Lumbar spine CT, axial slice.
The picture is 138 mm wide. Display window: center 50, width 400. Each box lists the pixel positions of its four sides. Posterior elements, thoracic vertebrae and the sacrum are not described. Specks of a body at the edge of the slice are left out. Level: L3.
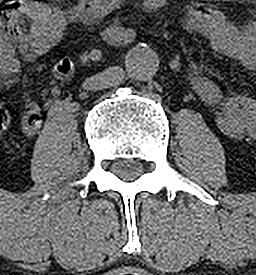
The L3 vertebral body is shown. The cancellous bone of L3 covers about 11.5 cm² here.
{"L3 body": "box left=88, top=90, right=166, bottom=158"}